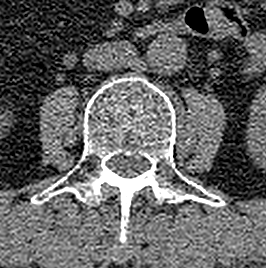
Lumbar spine CT, axial slice.
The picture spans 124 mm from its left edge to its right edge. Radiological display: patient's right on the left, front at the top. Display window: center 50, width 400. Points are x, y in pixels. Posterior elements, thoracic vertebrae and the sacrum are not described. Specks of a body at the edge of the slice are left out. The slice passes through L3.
Body of L3: (130, 115).
The L3 vertebral body is shown. It measures about 41 mm across and 38 mm from front to back on this slice. The cancellous bone of L3 measures about 70 HU.